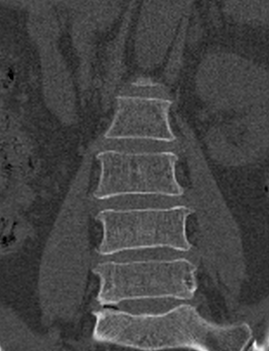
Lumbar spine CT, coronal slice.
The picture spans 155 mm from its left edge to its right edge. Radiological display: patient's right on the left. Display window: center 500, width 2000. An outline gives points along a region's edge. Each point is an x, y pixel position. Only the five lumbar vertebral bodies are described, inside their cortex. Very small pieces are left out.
The slice cuts through L2, L3, L4 and L5.
Position of the body of L2: outline 125,98 167,102 164,115 173,138 108,137.
Body of L3: outline 106,153 175,156 173,178 180,193 117,192 97,197 103,177 99,155.
The body of L4 is at outline 183,207 189,210 183,219 187,249 171,244 143,244 102,252 107,237 102,213.
Position of the body of L5: outline 149,261 190,263 194,267 194,290 190,296 165,294 135,296 117,301 100,299 103,280 95,270 100,265 126,265.